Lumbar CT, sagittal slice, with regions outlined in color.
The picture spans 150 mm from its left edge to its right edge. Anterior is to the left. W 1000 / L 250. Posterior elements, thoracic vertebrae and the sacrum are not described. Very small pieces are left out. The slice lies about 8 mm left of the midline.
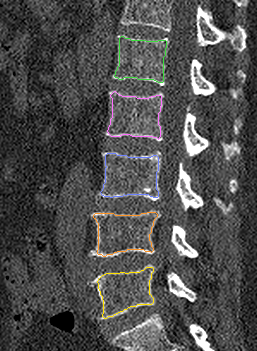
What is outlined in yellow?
The cancellous bone of the body of L5. Trabecular attenuation at L5 is about 90 HU.
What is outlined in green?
The body of L1.
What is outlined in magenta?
The cancellous bone of the body of L2. The cancellous bone of L2 measures about 140 HU.
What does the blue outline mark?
The body of L3.
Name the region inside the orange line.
The body of L4. Mean attenuation inside L4: about 100 HU.